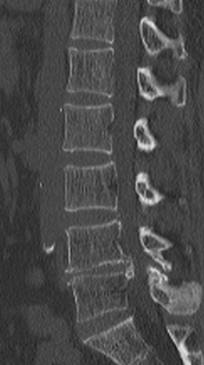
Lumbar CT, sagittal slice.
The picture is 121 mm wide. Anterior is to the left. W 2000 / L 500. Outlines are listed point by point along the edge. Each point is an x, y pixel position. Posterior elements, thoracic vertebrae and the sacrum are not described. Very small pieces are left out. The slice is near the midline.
The slice shows the L1, L2, L3, L4 and L5 vertebral bodies. Lordosis from the top of L1 to the bottom of L5 measures about 20°. Heights of L1 within the cortex: about 26 mm anterior, 23 mm central, 27 mm posterior.
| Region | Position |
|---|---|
| L1 body | outline 71,48 82,52 111,50 112,61 107,72 111,81 111,94 69,91 72,75 |
| L2 body | outline 68,105 86,107 88,109 103,105 111,106 112,119 103,127 111,140 109,151 89,148 65,149 67,140 67,112 65,107 |
| L3 body | outline 111,165 114,166 115,176 104,184 104,188 114,193 115,208 80,207 67,210 67,168 93,169 |
| L4 body | outline 116,221 119,231 108,242 108,245 117,247 126,260 89,263 76,274 69,273 68,231 74,226 105,226 |
| L5 body | outline 77,272 95,275 125,272 124,309 105,311 79,322 77,295 70,282 |